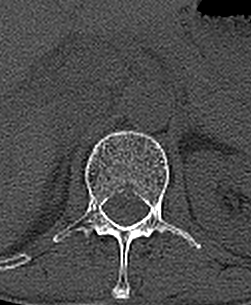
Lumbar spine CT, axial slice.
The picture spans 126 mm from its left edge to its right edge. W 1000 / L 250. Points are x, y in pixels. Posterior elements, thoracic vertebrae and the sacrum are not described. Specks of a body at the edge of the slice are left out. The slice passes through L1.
Findings: The L1 vertebral body is shown. It measures about 39 mm across and 36 mm from front to back on this slice.
L1 vertebral body: (134, 162).